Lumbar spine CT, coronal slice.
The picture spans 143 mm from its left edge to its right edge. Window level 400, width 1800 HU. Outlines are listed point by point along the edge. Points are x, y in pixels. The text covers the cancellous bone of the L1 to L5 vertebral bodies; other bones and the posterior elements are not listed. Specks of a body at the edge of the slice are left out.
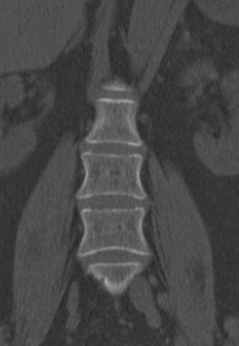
- Lumbar vertebral bodies on this slice: L2, L3, L4 and L5.
- Trabecular attenuation: 140 HU at L2, 120 HU at L3 and 120 HU at L4.
Position of the L2 vertebral body: outline 104,100 133,104 128,115 139,144 89,140 103,118.
The L3 vertebral body is at outline 86,154 139,156 138,181 144,196 80,196 87,178 83,157.
The L4 vertebral body is at outline 106,210 142,210 139,225 146,253 112,247 80,254 87,233 83,212.
L5 vertebral body: outline 114,264 135,264 138,266 138,269 123,283 123,285 112,287 100,275 95,273 93,267 96,265.